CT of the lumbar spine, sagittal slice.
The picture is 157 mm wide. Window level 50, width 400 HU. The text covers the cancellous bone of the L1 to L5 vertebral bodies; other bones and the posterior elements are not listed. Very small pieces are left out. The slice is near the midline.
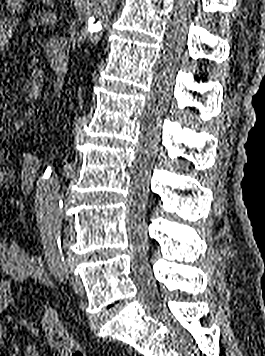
The slice shows the L1, L2, L3, L4 and L5 vertebral bodies. The cancellous bone measures about 160 HU at L1, 160 HU at L2, 140 HU at L3, 110 HU at L4 and 160 HU at L5. Lordosis from the top of L1 to the bottom of L5 measures about 30°. Heights of L3 within the cortex: about 26 mm anterior, 25 mm central, 26 mm posterior.